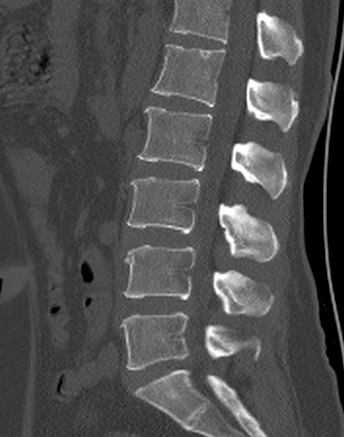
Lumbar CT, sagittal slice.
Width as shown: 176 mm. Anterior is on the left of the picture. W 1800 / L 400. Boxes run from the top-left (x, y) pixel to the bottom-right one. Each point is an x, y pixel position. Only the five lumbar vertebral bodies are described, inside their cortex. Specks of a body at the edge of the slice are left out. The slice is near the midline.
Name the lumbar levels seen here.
L1, L2, L3, L4 and L5.
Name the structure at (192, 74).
The L1 body.
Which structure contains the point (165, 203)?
The L3 body.
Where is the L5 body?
Box (126, 315) to (186, 368).
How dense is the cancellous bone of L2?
Trabecular attenuation at L2 is about 200 HU.
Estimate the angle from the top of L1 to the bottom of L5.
Lordosis from the top of L1 to the bottom of L5 measures about 20°.